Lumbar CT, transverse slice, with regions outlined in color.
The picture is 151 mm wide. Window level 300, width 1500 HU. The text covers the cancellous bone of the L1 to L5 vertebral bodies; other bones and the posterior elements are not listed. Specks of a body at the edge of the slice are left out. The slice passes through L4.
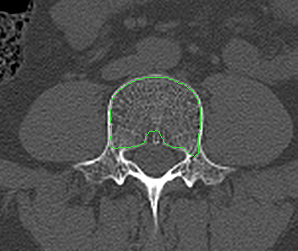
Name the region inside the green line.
The cancellous bone of the L4 body.